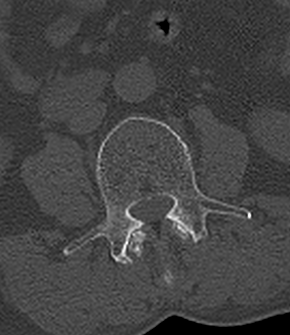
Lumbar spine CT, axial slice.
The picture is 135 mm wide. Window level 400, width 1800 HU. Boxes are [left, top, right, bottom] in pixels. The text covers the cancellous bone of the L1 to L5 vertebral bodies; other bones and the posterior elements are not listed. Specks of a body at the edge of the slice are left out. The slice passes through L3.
The slice cuts through the L3 vertebral body. Cross-sectional area of the cancellous bone of L3: about 13.6 cm². Trabecular attenuation at L3 is about 40 HU.
{"L3 vertebral body": "box [99, 119, 193, 212]"}